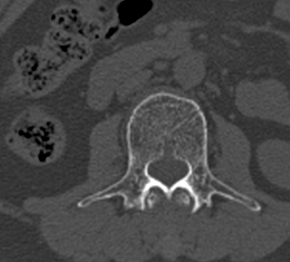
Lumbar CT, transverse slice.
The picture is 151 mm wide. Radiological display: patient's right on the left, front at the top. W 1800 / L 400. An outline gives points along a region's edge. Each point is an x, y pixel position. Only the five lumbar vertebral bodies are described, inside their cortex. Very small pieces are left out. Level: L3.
The L3 vertebral body is shown. It measures about 39 mm across and 37 mm from front to back on this slice.
Body of L3: outline 154,95 189,101 203,116 202,165 192,166 164,151 143,166 134,164 130,124 138,107.